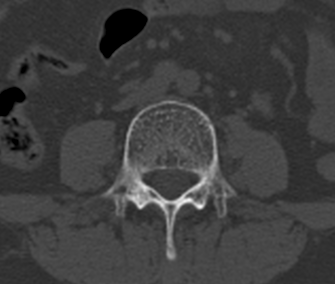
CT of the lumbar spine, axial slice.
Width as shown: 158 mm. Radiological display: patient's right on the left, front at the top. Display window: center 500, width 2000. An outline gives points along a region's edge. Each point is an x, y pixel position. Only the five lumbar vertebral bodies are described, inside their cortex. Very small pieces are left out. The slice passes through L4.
The slice cuts through the L4 vertebral body. Cross-sectional area of the cancellous bone of L4: about 10.8 cm². The cancellous bone of L4 measures about 120 HU.
Position of the body of L4: outline (165, 103) (187, 105) (208, 121) (215, 152) (209, 174) (176, 164) (128, 170) (126, 151) (133, 123) (145, 110).